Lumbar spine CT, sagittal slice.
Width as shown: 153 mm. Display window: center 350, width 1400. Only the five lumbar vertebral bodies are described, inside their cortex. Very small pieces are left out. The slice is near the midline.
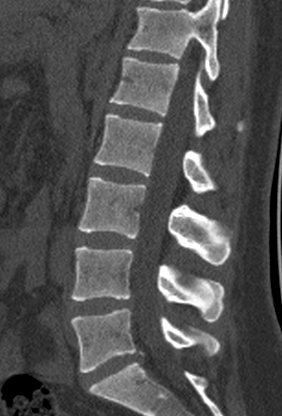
Lumbar vertebral bodies on this slice: L1, L2, L3, L4 and L5. The cancellous bone measures about 280 HU at L1, 280 HU at L2, 270 HU at L3, 250 HU at L4 and 260 HU at L5.